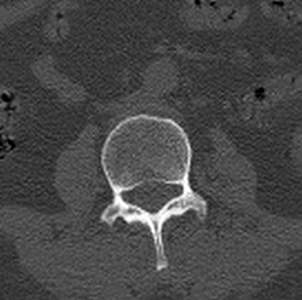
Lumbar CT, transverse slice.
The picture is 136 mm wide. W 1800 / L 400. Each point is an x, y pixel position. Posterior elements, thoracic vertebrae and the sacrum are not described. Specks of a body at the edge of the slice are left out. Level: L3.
Findings: The L3 vertebral body is shown. It measures about 37 mm across and 32 mm from front to back on this slice. The cancellous bone of L3 measures about 130 HU.
The L3 vertebral body is at (141, 148).